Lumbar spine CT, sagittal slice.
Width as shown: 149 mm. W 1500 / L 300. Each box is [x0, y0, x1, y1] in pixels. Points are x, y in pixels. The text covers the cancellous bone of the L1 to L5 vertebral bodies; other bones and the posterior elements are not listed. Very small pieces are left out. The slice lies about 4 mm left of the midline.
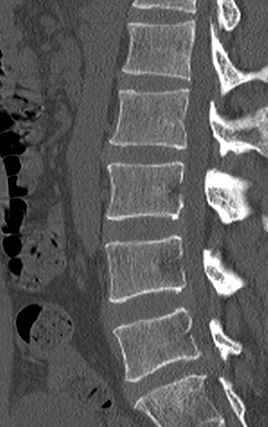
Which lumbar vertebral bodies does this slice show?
L1, L2, L3, L4 and L5.
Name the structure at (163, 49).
The body of L1.
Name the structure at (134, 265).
The body of L4.
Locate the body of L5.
Box [115, 311, 197, 379].
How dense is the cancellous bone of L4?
Mean attenuation inside L4: about 160 HU.